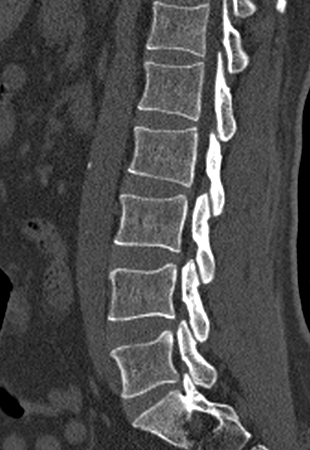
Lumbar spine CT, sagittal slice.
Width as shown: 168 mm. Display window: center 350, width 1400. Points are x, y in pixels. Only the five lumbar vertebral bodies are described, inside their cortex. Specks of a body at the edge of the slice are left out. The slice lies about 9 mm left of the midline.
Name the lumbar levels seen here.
L1, L2, L3, L4 and L5.
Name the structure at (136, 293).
The L4 body.
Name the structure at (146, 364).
The L5 body.
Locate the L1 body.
(172, 89).
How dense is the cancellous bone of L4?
Trabecular attenuation at L4 is about 160 HU.